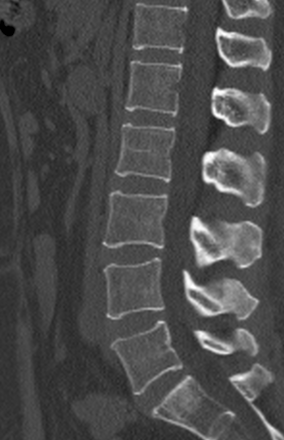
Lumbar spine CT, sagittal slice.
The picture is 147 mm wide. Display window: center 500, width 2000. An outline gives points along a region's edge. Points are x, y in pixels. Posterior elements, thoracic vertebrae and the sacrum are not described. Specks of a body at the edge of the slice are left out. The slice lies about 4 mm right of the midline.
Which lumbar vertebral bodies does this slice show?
L1, L2, L3, L4 and L5.
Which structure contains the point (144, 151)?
The L2 body.
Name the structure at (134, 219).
The L3 body.
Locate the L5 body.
Outline (163, 323) (167, 347) (175, 354) (179, 365) (168, 364) (136, 392) (127, 366) (112, 345) (119, 340) (146, 335).
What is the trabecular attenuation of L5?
The cancellous bone of L5 measures about 160 HU.
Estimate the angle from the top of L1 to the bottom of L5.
The angle between the upper endplate of L1 and the lower endplate of L5 is about 45°.